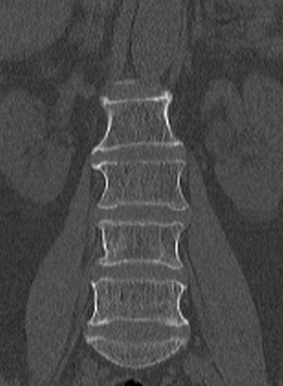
Lumbar spine CT, coronal slice.
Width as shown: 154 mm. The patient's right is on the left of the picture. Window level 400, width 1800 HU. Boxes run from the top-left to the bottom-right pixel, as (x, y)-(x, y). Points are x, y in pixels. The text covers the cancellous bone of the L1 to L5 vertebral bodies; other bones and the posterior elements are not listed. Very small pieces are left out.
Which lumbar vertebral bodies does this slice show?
L2, L3, L4 and L5.
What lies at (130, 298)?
The L5 vertebral body.
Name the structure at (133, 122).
The L2 vertebral body.
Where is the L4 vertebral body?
Box (101, 221)-(181, 267).
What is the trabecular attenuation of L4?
The cancellous bone of L4 measures about 100 HU.